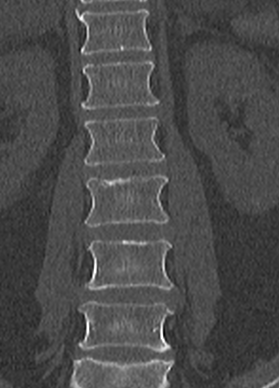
Lumbar CT, coronal slice.
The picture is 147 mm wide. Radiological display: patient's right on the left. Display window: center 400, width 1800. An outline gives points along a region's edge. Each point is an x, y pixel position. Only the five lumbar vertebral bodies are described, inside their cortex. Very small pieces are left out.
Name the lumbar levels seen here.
L1, L2, L3, L4 and L5.
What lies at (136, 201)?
The L3 vertebral body.
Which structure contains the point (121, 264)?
The L4 vertebral body.
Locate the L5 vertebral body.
Outline 89,303 164,305 167,312 161,322 160,334 165,347 161,350 146,344 109,343 86,349 83,343 89,334 89,321 81,309.
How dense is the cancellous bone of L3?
The cancellous bone of L3 measures about 130 HU.